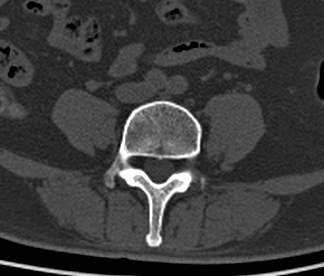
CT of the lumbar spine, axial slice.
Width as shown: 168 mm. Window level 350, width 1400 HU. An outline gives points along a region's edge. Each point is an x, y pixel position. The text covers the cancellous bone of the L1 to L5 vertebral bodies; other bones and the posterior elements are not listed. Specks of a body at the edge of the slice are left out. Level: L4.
The L4 vertebral body is shown. Here it is about 38 mm across and 28 mm from front to back.
Position of the L4 vertebral body: outline 157,102 178,106 194,120 199,128 195,154 162,157 124,151 133,114.